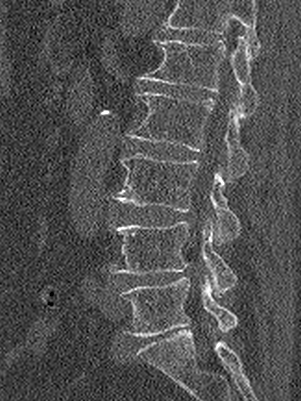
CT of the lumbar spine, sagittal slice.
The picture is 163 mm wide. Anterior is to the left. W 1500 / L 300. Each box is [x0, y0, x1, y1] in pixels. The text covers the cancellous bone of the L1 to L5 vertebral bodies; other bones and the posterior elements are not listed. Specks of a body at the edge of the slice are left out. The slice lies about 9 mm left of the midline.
- Lumbar vertebral bodies on this slice: L1, L2, L3, L4 and L5.
Position of the L1 vertebral body: box [148, 40, 222, 90].
Position of the L2 vertebral body: box [128, 96, 211, 150].
Position of the L3 vertebral body: box [120, 157, 196, 211].
The L4 vertebral body is at box [112, 224, 187, 274].
L5 vertebral body: box [124, 279, 187, 335].